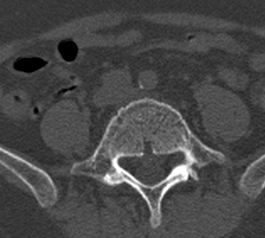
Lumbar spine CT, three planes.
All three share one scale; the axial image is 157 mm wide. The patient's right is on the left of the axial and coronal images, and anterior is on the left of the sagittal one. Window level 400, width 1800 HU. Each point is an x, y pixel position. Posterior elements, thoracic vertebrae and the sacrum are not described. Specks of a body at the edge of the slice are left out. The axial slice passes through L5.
Image 1, axial: body of L5 at (158, 126).
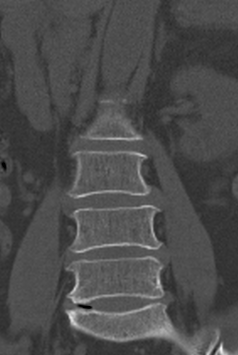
Image 2, coronal: body of L2 at (109, 128); body of L3 at (98, 172); body of L4 at (97, 227); body of L5 at (127, 276).
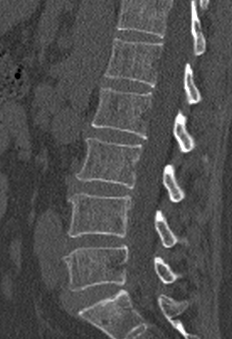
Image 3, sagittal: body of L1 at (129, 60); body of L2 at (122, 111); body of L3 at (109, 162); body of L4 at (91, 214); body of L5 at (88, 266).
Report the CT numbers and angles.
Summary: The cancellous bone measures about 150 HU at L1, 130 HU at L2, 130 HU at L3, 140 HU at L4 and 150 HU at L5. Lordosis from the top of L1 to the bottom of L5 measures about 15°. Inside its endplates, L5 is about 24 mm high at the front, 19 mm centrally and 22 mm at the back. Heights of L2 within the cortex: about 22 mm anterior, 20 mm central, 23 mm posterior.